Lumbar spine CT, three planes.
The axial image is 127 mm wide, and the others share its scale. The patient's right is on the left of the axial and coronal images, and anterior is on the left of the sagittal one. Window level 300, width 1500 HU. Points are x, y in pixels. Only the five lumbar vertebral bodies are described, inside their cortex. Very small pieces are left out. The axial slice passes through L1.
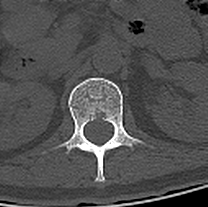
Image 1, axial: L1 body at (94, 96).
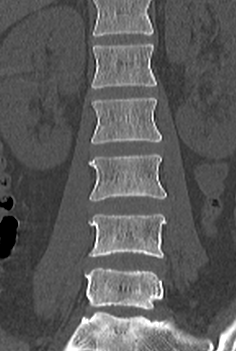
Image 2, coronal: L1 body at (129, 65); L2 body at (118, 120); L3 body at (133, 175); L4 body at (114, 232); L5 body at (106, 287).
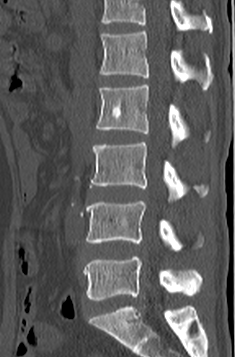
Image 3, sagittal: L1 body at (122, 52); L2 body at (120, 111); L3 body at (116, 165); L4 body at (109, 220); L5 body at (106, 278).
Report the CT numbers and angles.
- The cancellous bone measures about 250 HU at L1, 260 HU at L2, 250 HU at L3, 260 HU at L4 and 290 HU at L5.
- The angle between the upper endplate of L1 and the lower endplate of L5 is under 10°.
- Heights of L4 within the cortex: about 23 mm anterior, 20 mm central, 22 mm posterior.
- Inside its endplates, L2 is about 25 mm high at the front, 24 mm centrally and 28 mm at the back.